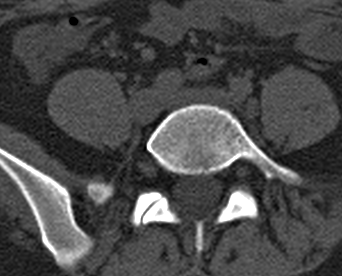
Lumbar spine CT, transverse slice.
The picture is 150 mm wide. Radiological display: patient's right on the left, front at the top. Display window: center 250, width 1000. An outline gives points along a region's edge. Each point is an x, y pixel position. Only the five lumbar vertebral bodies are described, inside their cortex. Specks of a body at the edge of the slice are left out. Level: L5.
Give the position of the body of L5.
Outline 194,107 231,117 252,148 219,169 171,169 154,155 149,141 175,113.
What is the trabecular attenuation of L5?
Trabecular attenuation at L5 is about 260 HU.